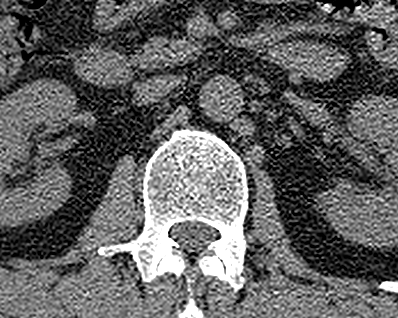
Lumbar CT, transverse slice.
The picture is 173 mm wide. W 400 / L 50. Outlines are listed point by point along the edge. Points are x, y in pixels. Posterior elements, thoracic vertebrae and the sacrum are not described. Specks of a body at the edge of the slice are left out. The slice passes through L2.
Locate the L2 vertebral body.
Outline 178,133 211,136 239,160 246,196 235,235 201,218 174,221 150,231 148,170.
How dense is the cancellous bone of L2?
Trabecular attenuation at L2 is about 120 HU.